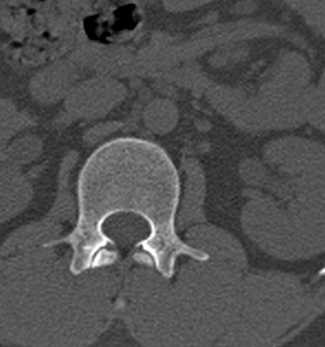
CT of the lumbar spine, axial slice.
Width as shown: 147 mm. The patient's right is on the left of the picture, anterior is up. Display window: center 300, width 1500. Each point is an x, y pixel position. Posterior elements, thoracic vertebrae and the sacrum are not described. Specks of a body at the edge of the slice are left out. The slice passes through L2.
The slice cuts through the L2 vertebral body. Here it is about 43 mm across and 39 mm from front to back. Trabecular attenuation at L2 is about 180 HU.
The L2 body is at (128, 174).